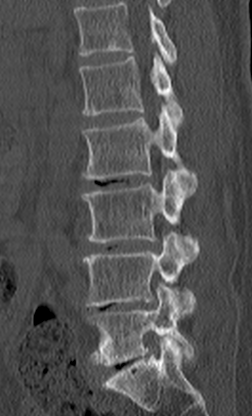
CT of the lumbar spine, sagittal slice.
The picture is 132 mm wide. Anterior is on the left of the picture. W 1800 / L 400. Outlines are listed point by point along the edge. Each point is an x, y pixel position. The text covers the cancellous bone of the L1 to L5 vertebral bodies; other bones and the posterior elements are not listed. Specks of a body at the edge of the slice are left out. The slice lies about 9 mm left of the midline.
The slice shows the L1, L2, L3, L4 and L5 vertebral bodies.
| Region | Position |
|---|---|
| L1 body | outline 131,59 134,67 133,86 141,110 106,110 86,114 88,97 83,68 124,64 |
| L2 body | outline 142,120 149,173 89,178 91,145 86,132 127,127 |
| L3 body | outline 143,186 149,186 154,196 152,239 93,240 94,214 85,196 |
| L4 body | outline 145,254 155,258 146,283 148,298 110,294 104,295 100,304 89,304 94,257 |
| L5 body | outline 122,312 141,313 148,316 147,326 140,337 142,352 139,354 118,353 109,358 104,353 104,346 109,338 108,333 95,319 110,313 |